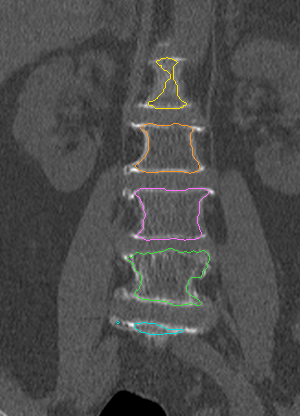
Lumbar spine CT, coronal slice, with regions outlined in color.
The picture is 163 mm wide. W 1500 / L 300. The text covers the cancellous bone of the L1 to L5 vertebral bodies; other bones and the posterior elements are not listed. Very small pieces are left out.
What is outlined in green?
The cancellous bone of the body of L4. Trabecular attenuation at L4 is about 60 HU.
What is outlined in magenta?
The cancellous bone of the body of L3.
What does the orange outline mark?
The cancellous bone of the body of L2. The cancellous bone of L2 measures about 40 HU.
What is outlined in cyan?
The cancellous bone of the body of L5.
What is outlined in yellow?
The cancellous bone of the body of L1.